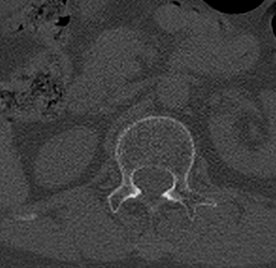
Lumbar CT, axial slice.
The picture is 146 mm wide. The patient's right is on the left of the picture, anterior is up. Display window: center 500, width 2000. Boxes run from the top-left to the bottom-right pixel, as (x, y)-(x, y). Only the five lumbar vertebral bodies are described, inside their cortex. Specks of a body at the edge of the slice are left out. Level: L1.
Findings: The L1 vertebral body is shown. Here it is about 40 mm across and 33 mm from front to back. Trabecular attenuation at L1 is about 40 HU.
Position of the L1 body: box (116, 118)-(192, 181).